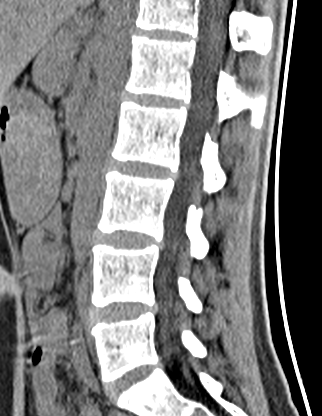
Lumbar CT, sagittal slice.
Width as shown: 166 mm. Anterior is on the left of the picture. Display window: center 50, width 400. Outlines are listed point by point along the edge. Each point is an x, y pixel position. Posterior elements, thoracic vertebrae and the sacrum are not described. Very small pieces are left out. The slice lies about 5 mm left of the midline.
{"body of L1": "outline 137,38 153,44 191,44 187,98 129,88 135,73", "body of L2": "outline 125,104 141,110 182,110 175,166 116,155", "body of L3": "outline 112,173 131,179 170,181 160,212 160,234 135,228 102,227 106,217 106,199 110,193 108,176", "body of L4": "outline 98,248 103,252 154,250 151,299 95,298", "body of L5": "outline 145,317 152,319 154,361 137,361 106,378 98,327 117,322 142,322"}
The slice cuts through L1, L2, L3, L4 and L5. Lordosis from the top of L1 to the bottom of L5 measures about 25°.